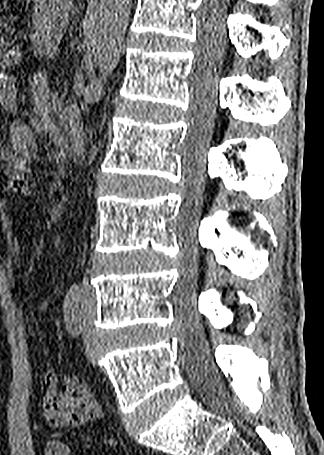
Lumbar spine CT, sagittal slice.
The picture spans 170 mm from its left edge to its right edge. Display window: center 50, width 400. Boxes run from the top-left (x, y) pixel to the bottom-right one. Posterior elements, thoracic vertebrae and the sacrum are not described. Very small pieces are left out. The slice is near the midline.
The slice cuts through L1, L2, L3, L4 and L5. Trabecular attenuation: 140 HU at L1, 130 HU at L2, 110 HU at L3, 130 HU at L4 and 130 HU at L5.
{"L1 vertebral body": "box (123, 51) to (190, 106)", "L2 vertebral body": "box (104, 121) to (184, 176)", "L3 vertebral body": "box (100, 197) to (178, 251)", "L4 vertebral body": "box (96, 272) to (175, 327)", "L5 vertebral body": "box (108, 342) to (178, 410)"}